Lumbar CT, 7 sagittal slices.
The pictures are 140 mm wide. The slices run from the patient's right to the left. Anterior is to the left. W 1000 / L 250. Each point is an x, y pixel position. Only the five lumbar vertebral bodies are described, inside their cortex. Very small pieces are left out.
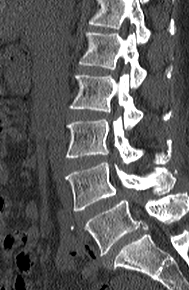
Image 1, 12 mm right of the midline: L1 vertebral body at (105, 47); L2 vertebral body at (96, 91); L3 vertebral body at (89, 137); L4 vertebral body at (88, 185); L5 vertebral body at (107, 227).
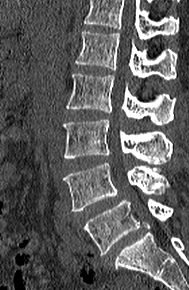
Image 2, 8 mm right of the midline: L1 vertebral body at (100, 49); L2 vertebral body at (89, 91); L3 vertebral body at (88, 138); L4 vertebral body at (86, 186); L5 vertebral body at (106, 228).
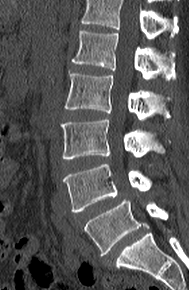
Image 3, 4 mm right of the midline: L1 vertebral body at (95, 48); L2 vertebral body at (88, 92); L3 vertebral body at (82, 139); L4 vertebral body at (85, 187); L5 vertebral body at (105, 229).
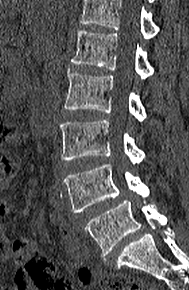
Image 4, near the midline: L1 vertebral body at (93, 48); L2 vertebral body at (85, 91); L3 vertebral body at (80, 139); L4 vertebral body at (85, 188); L5 vertebral body at (107, 229).
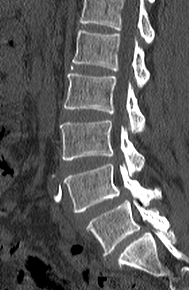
Image 5, 4 mm left of the midline: L1 vertebral body at (92, 48); L2 vertebral body at (85, 92); L3 vertebral body at (81, 139); L4 vertebral body at (86, 188); L5 vertebral body at (111, 227).
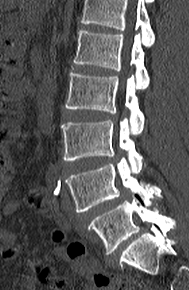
Image 6, 8 mm left of the midline: L1 vertebral body at (103, 50); L2 vertebral body at (86, 92); L3 vertebral body at (82, 139); L4 vertebral body at (88, 188); L5 vertebral body at (114, 226).
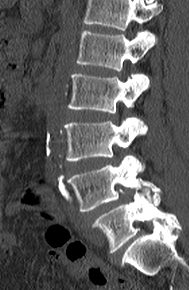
Image 7, 12 mm left of the midline: L1 vertebral body at (109, 51); L2 vertebral body at (94, 93); L3 vertebral body at (86, 139); L4 vertebral body at (95, 187); L5 vertebral body at (118, 222).
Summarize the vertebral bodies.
Summary: The cancellous bone measures about 200 HU at L1, 200 HU at L2, 200 HU at L3, 210 HU at L4 and 220 HU at L5. The angle between the upper endplate of L1 and the lower endplate of L5 is about 40°. Heights of L1 within the cortex: about 24 mm anterior, 21 mm central, 25 mm posterior. Heights of L5 within the cortex: about 25 mm anterior, 19 mm central, 21 mm posterior.